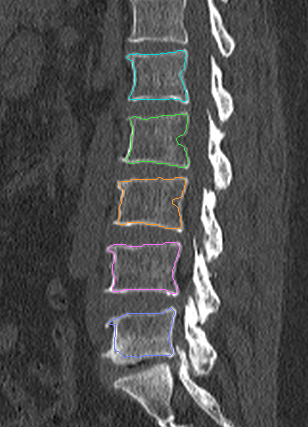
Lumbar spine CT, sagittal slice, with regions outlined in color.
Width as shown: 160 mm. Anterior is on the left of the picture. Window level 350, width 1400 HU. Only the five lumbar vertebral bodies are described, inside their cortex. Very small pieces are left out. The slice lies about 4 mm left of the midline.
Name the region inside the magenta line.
The L4 vertebral body. The cancellous bone of L4 measures about 150 HU.
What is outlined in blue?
The L5 vertebral body.
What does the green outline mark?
The cancellous bone of the L2 vertebral body.
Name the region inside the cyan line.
The L1 vertebral body.
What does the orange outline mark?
The cancellous bone of the L3 vertebral body.